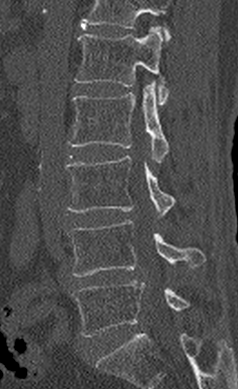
Lumbar CT, sagittal slice.
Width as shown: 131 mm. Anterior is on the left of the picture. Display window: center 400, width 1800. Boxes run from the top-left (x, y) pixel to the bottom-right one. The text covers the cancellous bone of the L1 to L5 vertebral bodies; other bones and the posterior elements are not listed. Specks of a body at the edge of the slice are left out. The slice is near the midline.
{"body of L1": "box (78, 36) to (139, 85)", "body of L2": "box (73, 94) to (132, 147)", "body of L3": "box (68, 159) to (130, 212)", "body of L4": "box (71, 223) to (134, 276)", "body of L5": "box (74, 283) to (141, 335)"}
The slice cuts through L1, L2, L3, L4 and L5. Trabecular attenuation: 40 HU at L1, 60 HU at L2, 40 HU at L3, 40 HU at L4 and 50 HU at L5. Lordosis from the top of L1 to the bottom of L5 measures about 25°.